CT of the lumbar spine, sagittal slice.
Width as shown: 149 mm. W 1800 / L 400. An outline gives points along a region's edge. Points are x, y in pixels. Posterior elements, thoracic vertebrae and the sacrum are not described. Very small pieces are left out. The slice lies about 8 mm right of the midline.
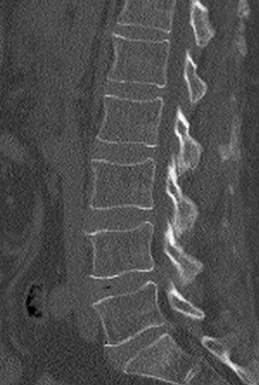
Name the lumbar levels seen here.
L1, L2, L3, L4 and L5.
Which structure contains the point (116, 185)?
The L3 body.
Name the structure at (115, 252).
The L4 body.
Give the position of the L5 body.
Outline 148,284 155,286 156,307 163,323 141,327 110,345 96,305 107,298 137,292.
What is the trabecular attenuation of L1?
The cancellous bone of L1 measures about 80 HU.